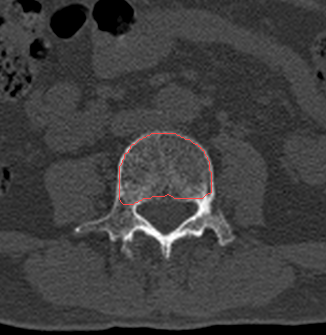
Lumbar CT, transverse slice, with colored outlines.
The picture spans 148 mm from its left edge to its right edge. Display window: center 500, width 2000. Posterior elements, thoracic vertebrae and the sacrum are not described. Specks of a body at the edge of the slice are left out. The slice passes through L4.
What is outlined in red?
The body of L4. The cancellous bone of L4 measures about 150 HU.